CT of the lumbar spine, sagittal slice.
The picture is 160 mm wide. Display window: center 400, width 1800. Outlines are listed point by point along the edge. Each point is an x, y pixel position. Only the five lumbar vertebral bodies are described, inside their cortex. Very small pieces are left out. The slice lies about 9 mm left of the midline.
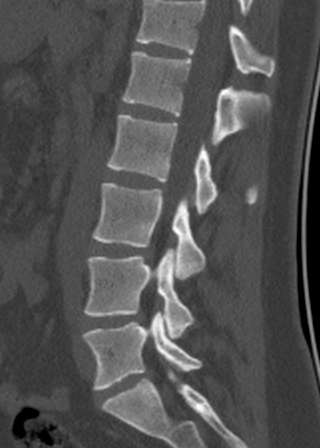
The slice shows the L1, L2, L3, L4 and L5 vertebral bodies. The cancellous bone measures about 280 HU at L1, 280 HU at L2, 270 HU at L3, 280 HU at L4 and 290 HU at L5.
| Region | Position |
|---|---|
| body of L1 | outline 136,57 177,59 189,64 183,85 177,87 181,91 181,101 175,111 125,99 135,74 |
| body of L2 | outline 121,117 144,123 175,125 175,137 166,162 168,168 163,177 111,166 117,151 |
| body of L3 | outline 105,185 120,189 159,191 158,212 147,245 96,237 105,207 |
| body of L4 | outline 93,259 142,260 146,281 137,293 135,311 87,313 94,291 |
| body of L5 | outline 134,324 143,336 138,350 143,371 128,371 99,389 99,359 85,336 95,331 122,331 |